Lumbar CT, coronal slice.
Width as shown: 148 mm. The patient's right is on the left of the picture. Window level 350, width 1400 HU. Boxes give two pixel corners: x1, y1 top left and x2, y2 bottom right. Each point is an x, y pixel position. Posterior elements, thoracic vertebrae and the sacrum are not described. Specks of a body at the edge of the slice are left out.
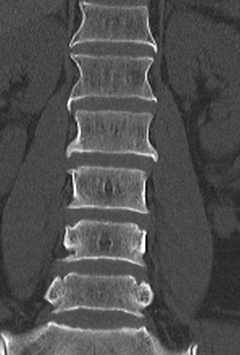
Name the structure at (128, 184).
The body of L3.
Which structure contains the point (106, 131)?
The body of L2.
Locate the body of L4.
Box x1=68 y1=222 x2=143 y2=262.
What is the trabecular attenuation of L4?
The cancellous bone of L4 measures about 200 HU.